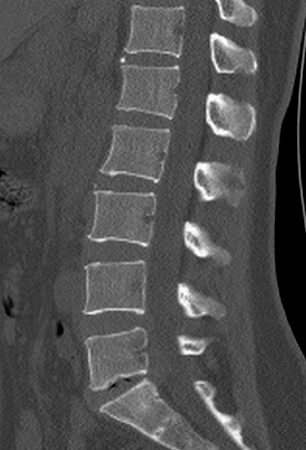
CT of the lumbar spine, sagittal slice.
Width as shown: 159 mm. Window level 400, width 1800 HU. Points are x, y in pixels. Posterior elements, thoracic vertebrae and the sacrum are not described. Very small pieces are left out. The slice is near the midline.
The slice shows the L1, L2, L3, L4 and L5 vertebral bodies. Trabecular attenuation: 220 HU at L1, 220 HU at L2, 210 HU at L3, 210 HU at L4 and 220 HU at L5. Lordosis from the top of L1 to the bottom of L5 measures about 25°.
The L1 body is at (145, 89).
Position of the L2 body: (134, 151).
Position of the L3 body: (119, 216).
The L4 body is at (110, 286).
L5 body: (117, 354).